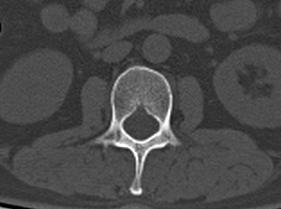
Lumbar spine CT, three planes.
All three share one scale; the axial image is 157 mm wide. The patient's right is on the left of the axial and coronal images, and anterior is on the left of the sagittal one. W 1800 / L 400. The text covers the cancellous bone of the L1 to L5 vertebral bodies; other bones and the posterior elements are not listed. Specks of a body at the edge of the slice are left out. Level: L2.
Image 1, axial: L2, about 200 HU.
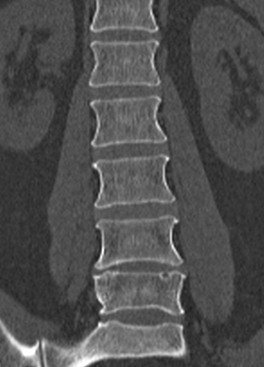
Image 2, coronal: L1, L2, L3, L4 and L5.
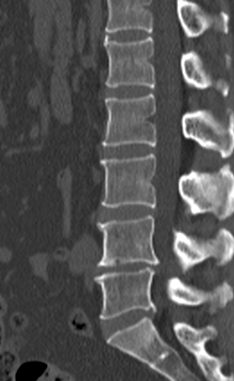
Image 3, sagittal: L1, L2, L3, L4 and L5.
The cancellous bone measures about 190 HU at L1, 190 HU at L2, 180 HU at L3, 160 HU at L4 and 170 HU at L5. Lordosis from the top of L1 to the bottom of L5 measures about 10°. Inside its endplates, L4 is about 23 mm high at the front, 21 mm centrally and 24 mm at the back. Inside its endplates, L1 is about 24 mm high at the front, 23 mm centrally and 25 mm at the back.